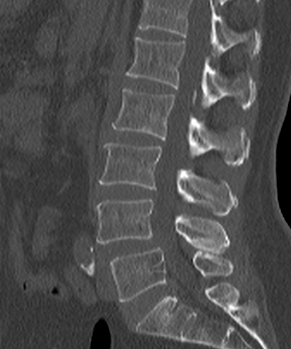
CT of the lumbar spine, sagittal slice.
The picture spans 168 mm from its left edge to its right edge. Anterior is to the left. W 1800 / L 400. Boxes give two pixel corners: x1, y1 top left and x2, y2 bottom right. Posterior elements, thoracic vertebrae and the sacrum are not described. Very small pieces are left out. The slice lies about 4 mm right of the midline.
Position of the L1 body: box x1=129 y1=39 x2=183 y2=85.
Position of the L2 body: box x1=115 y1=91 x2=172 y2=138.
Position of the L3 body: box x1=102 y1=145 x2=159 y2=188.
Position of the L4 body: box x1=98 y1=201 x2=151 y2=243.
The L5 body is at box x1=113 y1=250 x2=164 y2=300.
Findings: Lumbar vertebral bodies on this slice: L1, L2, L3, L4 and L5.